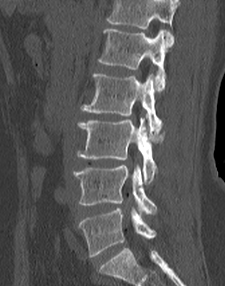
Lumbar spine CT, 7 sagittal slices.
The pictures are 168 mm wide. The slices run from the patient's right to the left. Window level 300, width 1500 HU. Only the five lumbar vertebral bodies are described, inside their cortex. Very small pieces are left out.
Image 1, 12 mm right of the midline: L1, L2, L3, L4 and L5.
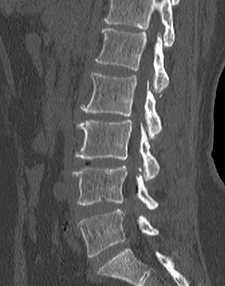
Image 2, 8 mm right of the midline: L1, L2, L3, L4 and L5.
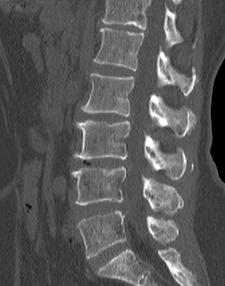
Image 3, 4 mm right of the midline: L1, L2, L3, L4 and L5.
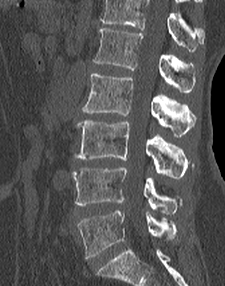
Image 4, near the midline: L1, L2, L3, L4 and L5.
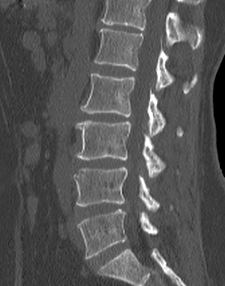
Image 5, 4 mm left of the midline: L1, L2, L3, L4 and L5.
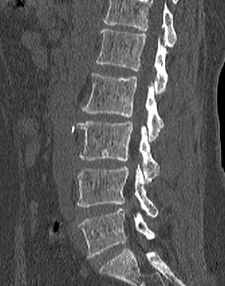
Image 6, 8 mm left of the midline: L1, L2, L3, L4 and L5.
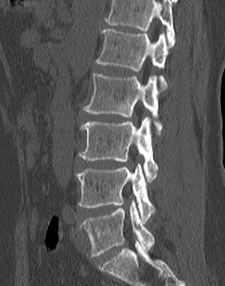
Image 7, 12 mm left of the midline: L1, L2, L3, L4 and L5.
- The cancellous bone measures about 180 HU at L1, 180 HU at L2, 160 HU at L3, 160 HU at L4 and 200 HU at L5.
- Lordosis from the top of L1 to the bottom of L5 measures about 40°.
- Inside its endplates, L2 is about 28 mm high at the front, 25 mm centrally and 27 mm at the back.
- Heights of L4 within the cortex: about 26 mm anterior, 21 mm central, 24 mm posterior.